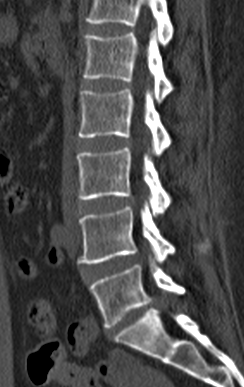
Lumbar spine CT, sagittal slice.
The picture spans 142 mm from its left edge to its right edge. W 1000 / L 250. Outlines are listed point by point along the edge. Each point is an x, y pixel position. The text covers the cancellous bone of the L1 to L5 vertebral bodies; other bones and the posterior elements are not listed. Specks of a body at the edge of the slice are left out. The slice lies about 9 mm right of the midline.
- Lumbar vertebral bodies on this slice: L1, L2, L3, L4 and L5.
- The cancellous bone measures about 150 HU at L1, 140 HU at L2, 130 HU at L3, 130 HU at L4 and 140 HU at L5.
Position of the L1 vertebral body: outline 130,35 134,43 129,79 87,77 90,63 88,38 109,39.
The L2 vertebral body is at outline 125,91 130,97 127,135 112,133 82,136 83,93 116,94.
L3 vertebral body: outline 123,151 128,154 129,192 126,195 108,193 82,198 82,168 79,156 109,155.
Position of the L4 vertebral body: outline 124,210 131,211 129,236 134,251 121,251 94,262 81,262 86,257 86,237 82,220 86,217 112,215.
Position of the L5 vertebral body: outline 134,267 138,268 140,289 148,301 127,308 107,326 93,287 104,279 124,274.